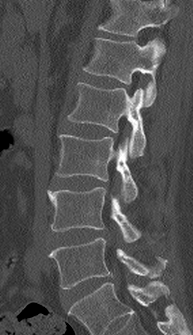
Lumbar spine CT, 5 sagittal slices.
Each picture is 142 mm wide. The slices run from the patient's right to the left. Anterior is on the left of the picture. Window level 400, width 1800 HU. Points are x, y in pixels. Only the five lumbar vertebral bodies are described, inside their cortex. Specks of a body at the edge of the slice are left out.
Image 1, 12 mm right of the midline: L1 vertebral body at (118, 59); L2 vertebral body at (99, 106); L3 vertebral body at (79, 156); L4 vertebral body at (73, 209); L5 vertebral body at (76, 263).
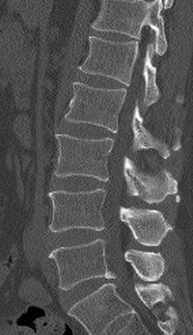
Image 2, 6 mm right of the midline: L1 vertebral body at (112, 59); L2 vertebral body at (99, 106); L3 vertebral body at (87, 157); L4 vertebral body at (73, 210); L5 vertebral body at (75, 263).
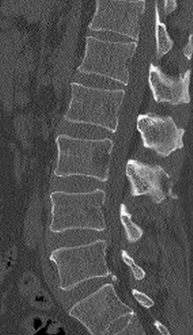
Image 3, near the midline: L1 vertebral body at (108, 59); L2 vertebral body at (90, 105); L3 vertebral body at (76, 156); L4 vertebral body at (70, 210); L5 vertebral body at (77, 263).
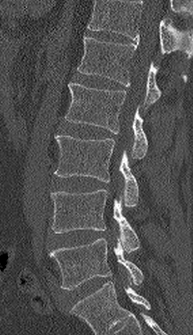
Image 4, 6 mm left of the midline: L1 vertebral body at (105, 59); L2 vertebral body at (92, 106); L3 vertebral body at (78, 157); L4 vertebral body at (71, 210); L5 vertebral body at (80, 263).
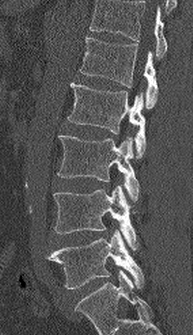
Image 5, 12 mm left of the midline: L1 vertebral body at (115, 62); L2 vertebral body at (96, 108); L3 vertebral body at (84, 158); L4 vertebral body at (77, 211); L5 vertebral body at (81, 263).
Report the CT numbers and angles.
The cancellous bone measures about 120 HU at L1, 130 HU at L2, 120 HU at L3, 120 HU at L4 and 120 HU at L5. Lordosis from the top of L1 to the bottom of L5 measures about 30°. Heights of L3 within the cortex: about 29 mm anterior, 25 mm central, 30 mm posterior. Inside its endplates, L1 is about 26 mm high at the front, 24 mm centrally and 30 mm at the back.